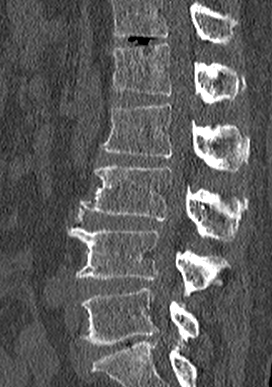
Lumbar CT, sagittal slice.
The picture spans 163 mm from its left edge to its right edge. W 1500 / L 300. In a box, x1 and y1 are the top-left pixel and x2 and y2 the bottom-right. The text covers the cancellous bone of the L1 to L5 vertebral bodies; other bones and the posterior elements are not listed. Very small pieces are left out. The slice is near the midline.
L1 body: box x1=113 y1=45 x2=170 y2=93.
Position of the L2 body: box x1=106 y1=106 x2=170 y2=156.
The L3 body is at box x1=90 y1=168 x2=168 y2=218.
Position of the L4 body: box x1=85 y1=231 x2=155 y2=278.
The L5 body is at box x1=85 y1=290 x2=153 y2=343.
Findings: Lumbar vertebral bodies on this slice: L1, L2, L3, L4 and L5. The cancellous bone measures about 170 HU at L1, 120 HU at L2, 130 HU at L3, 140 HU at L4 and 110 HU at L5. The angle between the upper endplate of L1 and the lower endplate of L5 is under 10°.